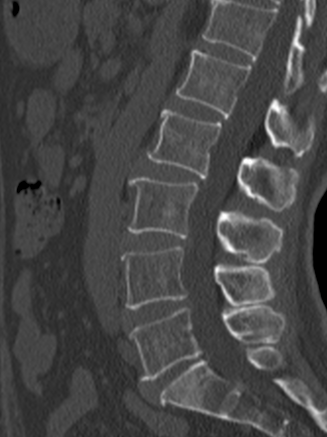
Lumbar CT, sagittal slice.
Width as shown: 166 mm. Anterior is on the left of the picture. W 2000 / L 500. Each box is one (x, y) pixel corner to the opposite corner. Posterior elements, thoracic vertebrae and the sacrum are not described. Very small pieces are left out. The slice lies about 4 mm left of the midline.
Lumbar vertebral bodies on this slice: L1, L2, L3, L4 and L5. Trabecular attenuation: 160 HU at L1, 140 HU at L2, 120 HU at L3, 100 HU at L4 and 120 HU at L5. Inside its endplates, L4 is about 27 mm high at the front, 22 mm centrally and 24 mm at the back.
Position of the body of L1: box (180, 54) to (248, 111).
The body of L2 is at box (151, 113) to (218, 174).
Position of the body of L3: box (131, 180) to (195, 235).
Position of the body of L4: box (125, 249) to (183, 306).
The body of L5 is at box (133, 310) to (196, 377).